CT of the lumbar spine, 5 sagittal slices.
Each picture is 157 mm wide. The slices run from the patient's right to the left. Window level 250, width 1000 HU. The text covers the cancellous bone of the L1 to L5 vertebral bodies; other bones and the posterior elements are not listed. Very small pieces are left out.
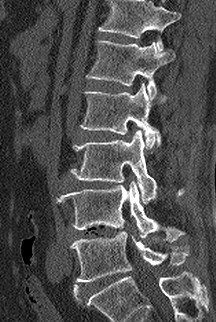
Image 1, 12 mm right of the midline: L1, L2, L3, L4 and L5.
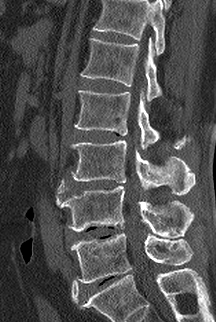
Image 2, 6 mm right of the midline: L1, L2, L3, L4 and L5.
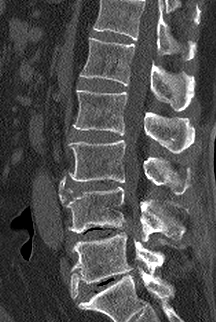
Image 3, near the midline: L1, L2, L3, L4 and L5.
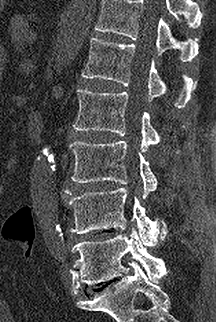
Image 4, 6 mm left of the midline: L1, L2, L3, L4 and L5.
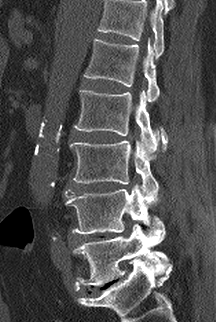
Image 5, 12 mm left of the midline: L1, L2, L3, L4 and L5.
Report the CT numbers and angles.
- The cancellous bone measures about 100 HU at L1, 100 HU at L2, 90 HU at L3, 110 HU at L4 and 120 HU at L5.
- The angle between the upper endplate of L1 and the lower endplate of L5 is about 25°.
- Inside its endplates, L5 is about 29 mm high at the front, 24 mm centrally and 25 mm at the back.
- Inside its endplates, L2 is about 28 mm high at the front, 25 mm centrally and 27 mm at the back.